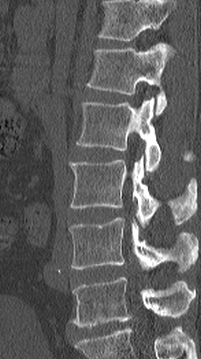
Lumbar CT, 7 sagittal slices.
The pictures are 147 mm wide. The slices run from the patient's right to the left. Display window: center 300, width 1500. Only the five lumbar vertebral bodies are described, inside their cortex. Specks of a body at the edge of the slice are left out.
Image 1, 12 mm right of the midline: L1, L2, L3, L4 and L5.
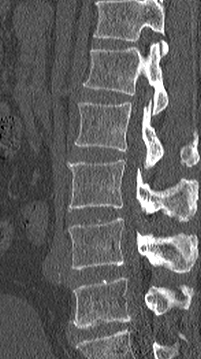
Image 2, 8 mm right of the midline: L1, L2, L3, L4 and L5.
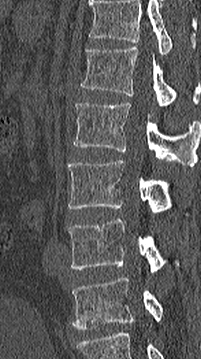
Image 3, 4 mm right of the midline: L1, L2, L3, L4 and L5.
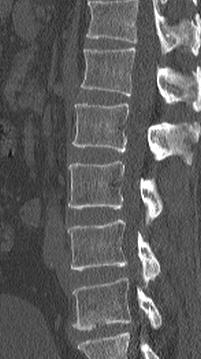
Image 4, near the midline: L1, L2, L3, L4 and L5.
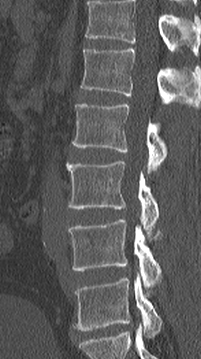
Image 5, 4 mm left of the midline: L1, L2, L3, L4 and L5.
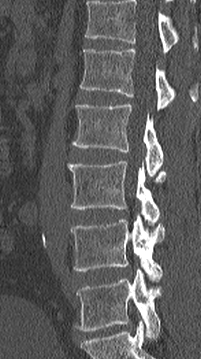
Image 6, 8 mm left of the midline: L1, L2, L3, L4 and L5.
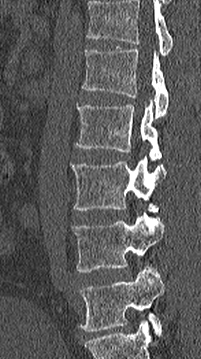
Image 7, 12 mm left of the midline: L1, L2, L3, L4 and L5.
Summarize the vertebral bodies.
- Trabecular attenuation: 140 HU at L1, 150 HU at L2, 140 HU at L3, 140 HU at L4 and 140 HU at L5.
- The angle between the upper endplate of L1 and the lower endplate of L5 is under 10°.
- Heights of L2 within the cortex: about 29 mm anterior, 26 mm central, 31 mm posterior.
- Heights of L5 within the cortex: about 29 mm anterior, 26 mm central, 30 mm posterior.